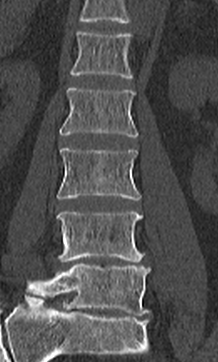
CT of the lumbar spine, coronal slice.
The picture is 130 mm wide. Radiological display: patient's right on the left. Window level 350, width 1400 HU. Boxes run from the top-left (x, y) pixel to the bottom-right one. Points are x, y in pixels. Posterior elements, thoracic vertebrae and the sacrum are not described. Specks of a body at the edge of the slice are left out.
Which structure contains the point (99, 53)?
The L1 body.
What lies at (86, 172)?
The L3 body.
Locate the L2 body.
Box (61, 90) to (136, 137).
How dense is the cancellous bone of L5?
Trabecular attenuation at L5 is about 240 HU.